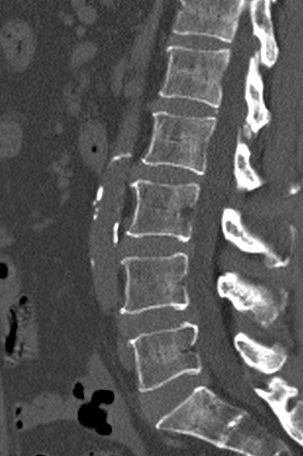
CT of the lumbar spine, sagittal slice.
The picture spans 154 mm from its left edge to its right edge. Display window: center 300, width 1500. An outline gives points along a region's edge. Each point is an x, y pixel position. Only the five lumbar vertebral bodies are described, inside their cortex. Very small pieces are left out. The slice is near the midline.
The slice cuts through L1, L2, L3, L4 and L5. Trabecular attenuation: 180 HU at L1, 160 HU at L2, 130 HU at L3, 130 HU at L4 and 160 HU at L5. Lordosis from the top of L1 to the bottom of L5 measures about 35°.
The L1 body is at outline (172, 47) (201, 52) (227, 51) (224, 68) (216, 79) (220, 93) (216, 105) (187, 96) (163, 96) (170, 73).
Position of the L2 body: outline (158, 113) (212, 120) (210, 135) (202, 148) (202, 172) (180, 165) (150, 165) (145, 162) (157, 135).
L3 body: outline (140, 182) (160, 186) (196, 186) (194, 202) (178, 211) (178, 214) (188, 221) (188, 237) (170, 233) (131, 235) (139, 213).
The L4 body is at outline (177, 255) (184, 255) (184, 274) (177, 281) (184, 288) (184, 304) (172, 302) (128, 312) (129, 270) (123, 261).
L5 body: outline (186, 326) (194, 328) (192, 351) (198, 367) (190, 367) (142, 391) (135, 340) (146, 333) (175, 331).